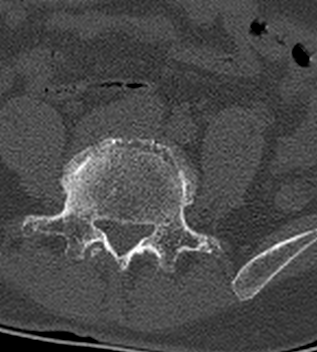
Lumbar spine CT, axial slice.
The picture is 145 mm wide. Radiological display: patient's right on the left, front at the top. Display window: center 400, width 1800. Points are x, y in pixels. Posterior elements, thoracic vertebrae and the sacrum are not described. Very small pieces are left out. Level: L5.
Findings: The L5 vertebral body is shown. Cross-sectional area of the cancellous bone of L5: about 15.2 cm². Trabecular attenuation at L5 is about 190 HU.
Body of L5: (121, 182).